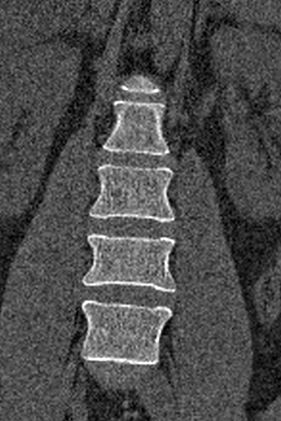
Lumbar spine CT, coronal slice.
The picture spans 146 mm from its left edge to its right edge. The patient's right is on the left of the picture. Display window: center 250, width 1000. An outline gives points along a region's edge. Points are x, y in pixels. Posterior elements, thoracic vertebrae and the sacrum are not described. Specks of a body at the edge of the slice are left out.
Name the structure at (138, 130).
The body of L2.
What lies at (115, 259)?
The body of L4.
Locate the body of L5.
Outline 88,303 112,307 163,308 169,311 170,316 157,333 155,358 151,361 132,361 119,357 91,357 86,351 92,331 92,321 86,312.
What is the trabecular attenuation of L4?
Trabecular attenuation at L4 is about 200 HU.